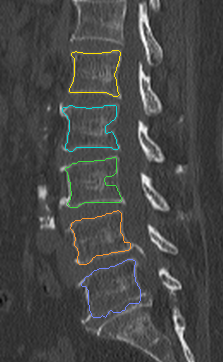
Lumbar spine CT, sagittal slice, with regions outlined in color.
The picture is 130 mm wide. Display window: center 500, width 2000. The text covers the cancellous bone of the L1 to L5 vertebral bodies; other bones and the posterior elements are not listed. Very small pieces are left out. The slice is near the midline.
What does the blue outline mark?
The cancellous bone of the L5 body.
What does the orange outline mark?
The cancellous bone of the L4 body. Mean attenuation inside L4: about 100 HU.
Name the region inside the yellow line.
The L1 body.
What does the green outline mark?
The L3 body. Mean attenuation inside L3: about 130 HU.
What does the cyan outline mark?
The L2 body. Trabecular attenuation at L2 is about 120 HU.